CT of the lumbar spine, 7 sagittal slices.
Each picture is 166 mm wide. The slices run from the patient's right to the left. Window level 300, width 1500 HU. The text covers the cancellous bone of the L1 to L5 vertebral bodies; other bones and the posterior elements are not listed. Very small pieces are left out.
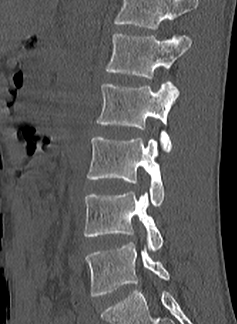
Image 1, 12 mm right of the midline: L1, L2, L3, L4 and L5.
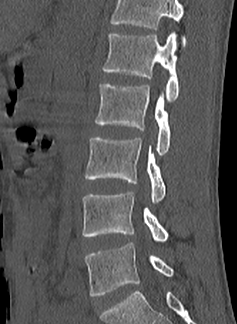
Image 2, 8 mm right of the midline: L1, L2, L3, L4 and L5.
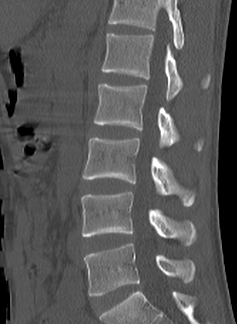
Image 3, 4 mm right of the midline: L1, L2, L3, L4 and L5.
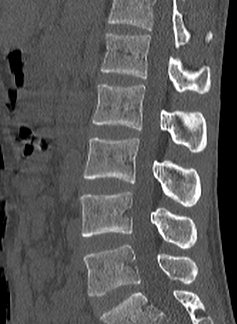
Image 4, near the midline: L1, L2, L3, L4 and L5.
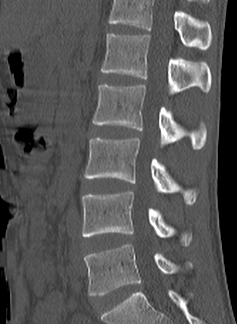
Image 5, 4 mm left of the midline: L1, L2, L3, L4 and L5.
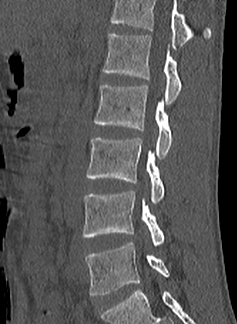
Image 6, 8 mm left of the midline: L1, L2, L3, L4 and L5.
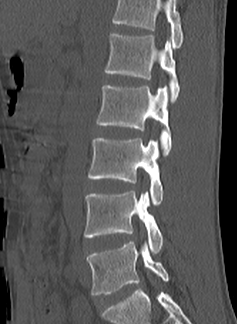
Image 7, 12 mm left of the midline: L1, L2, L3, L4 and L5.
Summary: Trabecular attenuation: 200 HU at L1, 200 HU at L2, 200 HU at L3, 210 HU at L4 and 220 HU at L5. Lordosis from the top of L1 to the bottom of L5 measures about 25°. Inside its endplates, L3 is about 27 mm high at the front, 25 mm centrally and 28 mm at the back. Inside its endplates, L5 is about 29 mm high at the front, 24 mm centrally and 24 mm at the back.